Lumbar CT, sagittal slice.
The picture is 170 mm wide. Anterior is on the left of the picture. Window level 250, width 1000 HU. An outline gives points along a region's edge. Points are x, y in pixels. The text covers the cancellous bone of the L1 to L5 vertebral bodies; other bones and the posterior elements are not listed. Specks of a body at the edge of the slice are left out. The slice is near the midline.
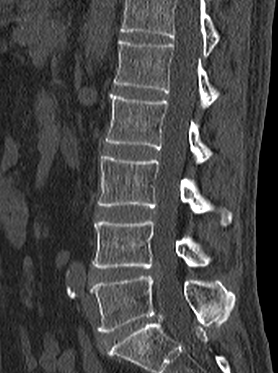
Lumbar vertebral bodies on this slice: L1, L2, L3, L4 and L5. Trabecular attenuation: 100 HU at L1, 120 HU at L2, 100 HU at L3, 150 HU at L4 and 90 HU at L5. Lordosis from the top of L1 to the bottom of L5 measures about 25°.
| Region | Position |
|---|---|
| L1 vertebral body | outline 122,44 171,45 168,89 118,85 |
| L2 vertebral body | outline 114,98 130,103 165,103 158,147 113,144 107,140 114,120 |
| L3 vertebral body | outline 103,158 120,163 156,163 155,178 152,181 153,205 138,202 121,202 106,206 101,204 104,192 |
| L4 vertebral body | outline 102,223 125,227 151,223 152,234 148,243 150,264 148,266 125,263 103,268 96,266 99,253 99,231 96,225 |
| L5 vertebral body | outline 145,278 149,281 150,316 127,320 112,330 102,331 104,315 99,298 93,289 105,284 119,284 |